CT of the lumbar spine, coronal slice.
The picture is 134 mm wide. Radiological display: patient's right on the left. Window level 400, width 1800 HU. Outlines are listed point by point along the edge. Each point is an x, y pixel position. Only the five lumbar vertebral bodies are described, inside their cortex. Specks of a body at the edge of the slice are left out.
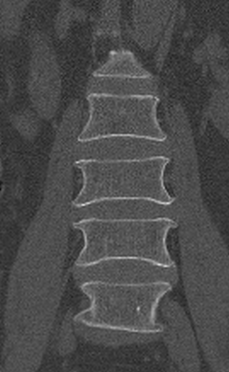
The slice cuts through L1, L2, L3, L4 and L5. The cancellous bone measures about 90 HU at L2, 90 HU at L3, 100 HU at L4 and 110 HU at L5.
The L1 vertebral body is at outline 123,53 128,53 133,62 147,75 143,77 97,75 104,67 111,64 114,54 121,55.
Position of the L2 vertebral body: outline 90,95 155,97 155,122 163,139 112,134 82,141 92,115.
L3 vertebral body: outline 155,158 166,160 161,182 169,202 148,197 115,197 75,204 86,183 79,162.
The L4 vertebral body is at outline 92,219 165,219 174,223 167,228 163,238 164,249 171,264 167,266 139,257 104,257 78,265 86,247 86,237 85,233 75,225.
The L5 vertebral body is at outline 96,282 127,285 159,282 168,285 169,288 157,298 152,310 152,320 157,330 89,325 78,320 79,315 94,306 94,302 84,291 84,286.